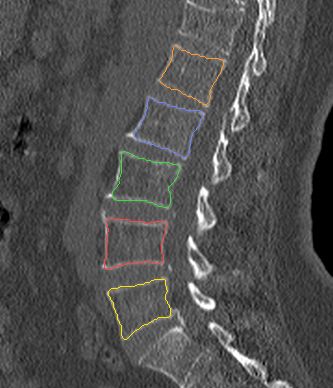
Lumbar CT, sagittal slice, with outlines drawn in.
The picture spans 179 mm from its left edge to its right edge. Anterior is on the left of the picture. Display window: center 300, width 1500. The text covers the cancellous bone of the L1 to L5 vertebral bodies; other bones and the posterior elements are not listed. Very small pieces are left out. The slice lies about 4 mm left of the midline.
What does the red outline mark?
The L4 vertebral body. Mean attenuation inside L4: about 60 HU.
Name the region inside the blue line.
The L2 vertebral body. Mean attenuation inside L2: about 90 HU.
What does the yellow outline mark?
The L5 vertebral body.
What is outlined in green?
The L3 vertebral body.
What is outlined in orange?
The cancellous bone of the L1 vertebral body.